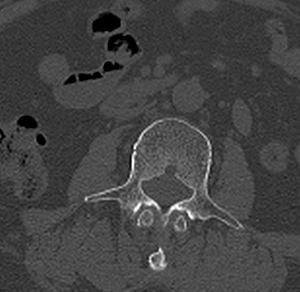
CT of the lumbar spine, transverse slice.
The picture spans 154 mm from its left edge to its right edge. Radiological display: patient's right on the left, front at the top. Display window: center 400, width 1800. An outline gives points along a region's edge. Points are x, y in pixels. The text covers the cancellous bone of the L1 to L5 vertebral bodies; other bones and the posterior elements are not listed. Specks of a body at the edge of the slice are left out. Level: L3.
The slice cuts through the L3 vertebral body. The cancellous bone of L3 covers about 9.7 cm² here. The cancellous bone of L3 measures about 100 HU.
Position of the L3 vertebral body: outline 167,120 184,122 200,132 210,146 202,191 179,178 171,165 158,175 137,182 132,179 136,146 142,136.